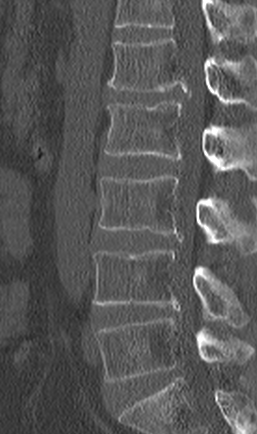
CT of the lumbar spine, sagittal slice.
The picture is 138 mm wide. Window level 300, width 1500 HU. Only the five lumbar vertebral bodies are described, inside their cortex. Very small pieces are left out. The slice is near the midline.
Lumbar vertebral bodies on this slice: L1, L2, L3, L4 and L5. The cancellous bone measures about 90 HU at L1, 80 HU at L2, 80 HU at L3, 70 HU at L4 and 70 HU at L5. Heights of L1 within the cortex: about 26 mm anterior, 25 mm central, 26 mm posterior.